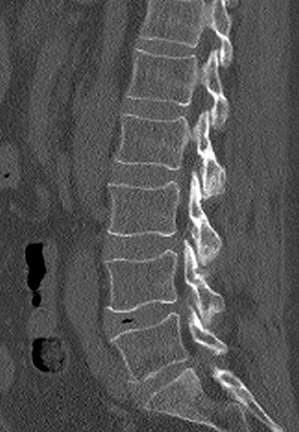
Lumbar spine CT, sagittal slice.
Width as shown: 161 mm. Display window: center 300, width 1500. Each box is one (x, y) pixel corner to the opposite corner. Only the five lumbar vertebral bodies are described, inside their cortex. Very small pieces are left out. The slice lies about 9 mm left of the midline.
The slice shows the L1, L2, L3, L4 and L5 vertebral bodies.
Body of L1: box (130, 51) to (194, 103).
The body of L2 is at box (117, 116) to (185, 168).
Body of L3: box (111, 185) to (177, 235).
Position of the body of L4: box (108, 253) to (176, 311).
Body of L5: box (114, 314) to (185, 382).